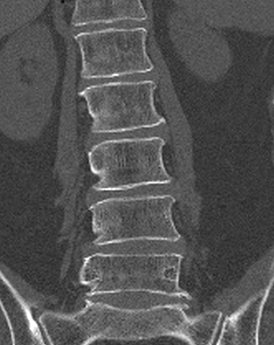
Lumbar spine CT, coronal slice.
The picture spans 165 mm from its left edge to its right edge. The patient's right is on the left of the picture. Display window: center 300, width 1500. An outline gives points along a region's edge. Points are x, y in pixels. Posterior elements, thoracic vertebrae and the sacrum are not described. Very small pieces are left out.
The slice cuts through L1, L2, L3, L4 and L5. The cancellous bone measures about 70 HU at L1, 80 HU at L2, 80 HU at L3, 70 HU at L4 and 80 HU at L5.
The L1 vertebral body is at outline (121, 29) (144, 30) (144, 54) (151, 68) (87, 77) (78, 37), except outline (107, 49) (111, 49) (111, 58) (107, 58) (105, 55).
L2 vertebral body: outline (145, 82) (154, 86) (151, 104) (159, 122) (104, 131) (95, 128) (97, 118) (84, 93) (87, 90), except outline (114, 98) (121, 98) (126, 103) (126, 111) (118, 116) (110, 116) (106, 112) (106, 103).
Position of the L3 vertebral body: outline (154, 139) (163, 141) (159, 155) (167, 180) (99, 187) (105, 174) (92, 166) (94, 149) (104, 144).
The L4 vertebral body is at outline (151, 197) (173, 199) (170, 221) (177, 239) (146, 237) (98, 242) (105, 231) (96, 229) (94, 206).
The L5 vertebral body is at outline (96, 255) (178, 256) (176, 286) (181, 294) (158, 289) (95, 292) (88, 282) (86, 265).